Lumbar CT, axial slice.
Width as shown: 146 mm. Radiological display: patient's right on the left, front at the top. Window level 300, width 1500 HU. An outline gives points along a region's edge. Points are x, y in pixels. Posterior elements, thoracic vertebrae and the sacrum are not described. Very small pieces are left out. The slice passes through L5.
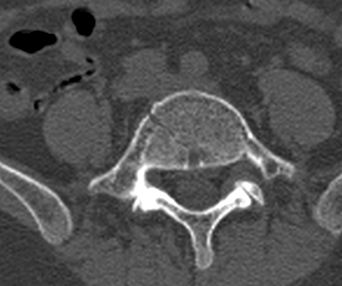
L5 body: outline 189,92 227,104 261,153 245,152 228,164 189,159 186,166 129,169 127,152 156,105.
The L5 vertebral body is shown. The cancellous bone of L5 covers about 12.2 cm² here. Mean attenuation inside L5: about 180 HU.